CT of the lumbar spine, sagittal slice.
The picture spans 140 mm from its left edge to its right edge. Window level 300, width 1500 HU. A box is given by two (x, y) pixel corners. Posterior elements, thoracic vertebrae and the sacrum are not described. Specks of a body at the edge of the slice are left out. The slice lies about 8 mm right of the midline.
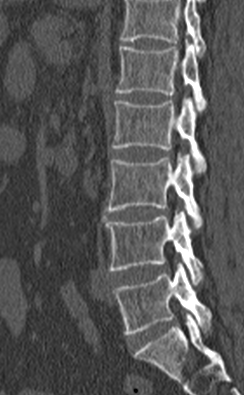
The slice cuts through L1, L2, L3, L4 and L5. The cancellous bone measures about 160 HU at L1, 150 HU at L2, 150 HU at L3, 100 HU at L4 and 130 HU at L5.
Position of the L1 body: box (119, 48)-(174, 94).
L2 body: box (114, 102)-(170, 149).
Position of the L3 body: box (111, 160)-(168, 210).
Position of the L4 body: box (109, 219)-(165, 269).
Position of the L5 body: box (118, 276)-(170, 332).